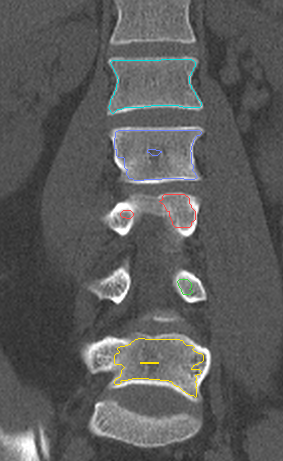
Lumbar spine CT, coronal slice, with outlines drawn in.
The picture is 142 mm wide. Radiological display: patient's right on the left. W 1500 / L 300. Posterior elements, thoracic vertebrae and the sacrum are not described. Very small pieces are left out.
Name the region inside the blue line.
The L2 vertebral body.
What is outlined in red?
The cancellous bone of the L3 vertebral body.
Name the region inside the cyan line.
The L1 vertebral body.
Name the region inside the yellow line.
The L5 vertebral body. Trabecular attenuation at L5 is about 260 HU.
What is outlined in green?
The cancellous bone of the L4 vertebral body.